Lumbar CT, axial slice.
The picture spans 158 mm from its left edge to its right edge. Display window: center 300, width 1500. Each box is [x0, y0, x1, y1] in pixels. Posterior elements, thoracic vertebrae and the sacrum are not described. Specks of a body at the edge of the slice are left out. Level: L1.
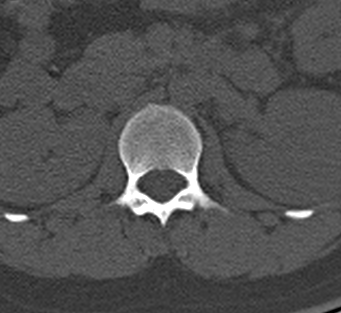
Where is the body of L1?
Box [121, 108, 199, 176].
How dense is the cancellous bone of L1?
The cancellous bone of L1 measures about 270 HU.